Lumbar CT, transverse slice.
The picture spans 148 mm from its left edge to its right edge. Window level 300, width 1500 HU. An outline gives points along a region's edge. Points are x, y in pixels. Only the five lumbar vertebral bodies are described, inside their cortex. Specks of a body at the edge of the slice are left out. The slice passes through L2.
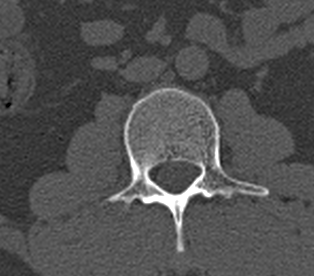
{"L2 body": "outline 162,90 186,93 209,110 216,123 216,162 211,167 172,154 144,169 135,164 126,142 131,114"}
The slice cuts through the L2 vertebral body. Here it is about 42 mm across and 37 mm from front to back.